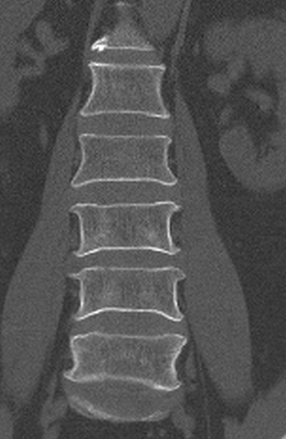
Lumbar CT, coronal slice.
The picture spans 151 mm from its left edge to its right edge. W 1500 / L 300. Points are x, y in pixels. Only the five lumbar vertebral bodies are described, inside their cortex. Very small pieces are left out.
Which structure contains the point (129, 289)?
The L4 body.
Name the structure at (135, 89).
The L1 body.
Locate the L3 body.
(107, 226).
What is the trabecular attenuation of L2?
The cancellous bone of L2 measures about 100 HU.